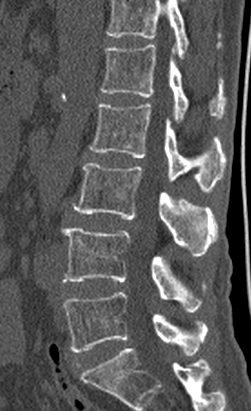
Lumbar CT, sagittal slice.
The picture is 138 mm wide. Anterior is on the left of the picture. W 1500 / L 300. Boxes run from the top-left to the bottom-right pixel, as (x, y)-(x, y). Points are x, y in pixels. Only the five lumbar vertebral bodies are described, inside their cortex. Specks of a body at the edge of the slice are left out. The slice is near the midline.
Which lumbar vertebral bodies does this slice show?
L1, L2, L3, L4 and L5.
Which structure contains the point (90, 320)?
The L5 body.
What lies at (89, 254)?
The L4 body.
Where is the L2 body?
Box (92, 107)-(149, 156).
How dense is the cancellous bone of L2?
Trabecular attenuation at L2 is about 140 HU.
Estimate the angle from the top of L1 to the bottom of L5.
The angle between the upper endplate of L1 and the lower endplate of L5 is about 20°.